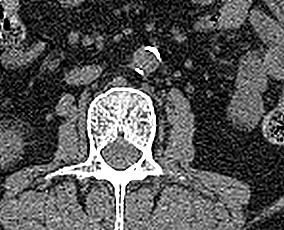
Lumbar CT, transverse slice.
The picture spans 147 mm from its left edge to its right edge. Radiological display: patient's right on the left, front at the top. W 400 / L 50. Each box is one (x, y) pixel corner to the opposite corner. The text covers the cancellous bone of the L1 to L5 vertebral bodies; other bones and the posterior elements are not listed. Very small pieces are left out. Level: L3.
Findings: The slice cuts through the L3 vertebral body. Here it is about 33 mm across and 30 mm from front to back. Mean attenuation inside L3: about 160 HU.
Position of the L3 body: box (90, 90) to (154, 148).